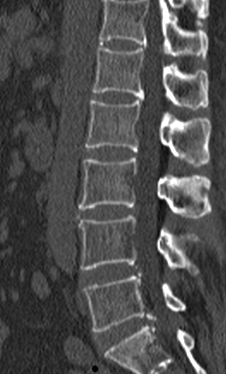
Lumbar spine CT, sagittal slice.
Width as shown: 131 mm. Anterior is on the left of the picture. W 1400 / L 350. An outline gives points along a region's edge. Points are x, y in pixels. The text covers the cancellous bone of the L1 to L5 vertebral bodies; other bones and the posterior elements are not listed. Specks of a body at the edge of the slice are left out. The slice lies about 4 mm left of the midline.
Lumbar vertebral bodies on this slice: L1, L2, L3, L4 and L5. Trabecular attenuation: 140 HU at L1, 160 HU at L2, 140 HU at L3, 110 HU at L4 and 120 HU at L5.
{"L1 vertebral body": "outline (101, 48) (111, 53) (141, 52) (141, 63) (137, 71) (137, 85) (141, 94) (115, 89) (105, 89) (100, 93) (94, 90) (98, 80)", "L2 vertebral body": "outline (93, 103) (108, 108) (137, 105) (132, 124) (135, 148) (123, 144) (87, 145) (94, 119)", "L3 vertebral body": "outline (86, 161) (99, 165) (120, 165) (133, 161) (134, 173) (127, 182) (127, 186) (132, 192) (132, 203) (96, 203) (83, 208) (86, 200)", "L4 vertebral body": "outline (84, 220) (94, 223) (132, 220) (132, 232) (124, 241) (131, 245) (132, 259) (101, 261) (82, 268) (86, 256) (86, 231) (80, 224)", "L5 vertebral body": "outline (136, 279) (136, 298) (141, 305) (141, 314) (123, 318) (101, 330) (94, 330) (94, 312) (86, 289)"}